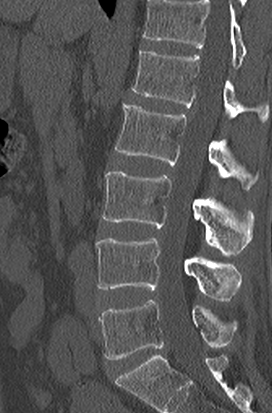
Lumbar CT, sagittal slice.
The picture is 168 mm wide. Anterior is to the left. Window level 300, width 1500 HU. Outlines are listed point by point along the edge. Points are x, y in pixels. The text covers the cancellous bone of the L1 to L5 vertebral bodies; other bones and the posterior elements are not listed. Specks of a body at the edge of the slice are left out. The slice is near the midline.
Position of the L1 vertebral body: outline (141, 52) (163, 58) (198, 59) (198, 71) (185, 81) (193, 86) (189, 104) (136, 92).
The L2 vertebral body is at outline (125, 107) (183, 117) (182, 134) (166, 137) (178, 146) (173, 162) (149, 154) (117, 151) (126, 124).
Position of the L3 vertebral body: outline (111, 173) (128, 178) (168, 180) (167, 194) (152, 198) (149, 203) (164, 206) (162, 225) (150, 221) (109, 221) (105, 218) (108, 202) (107, 175).
Position of the L4 vertebral body: outline (104, 240) (115, 243) (145, 243) (154, 239) (160, 253) (146, 263) (155, 270) (156, 285) (111, 286) (109, 289) (103, 289) (100, 286) (102, 263) (100, 248) (96, 244).
Position of the L5 vertebral body: outline (147, 301) (157, 307) (156, 321) (141, 324) (159, 328) (161, 344) (143, 346) (118, 355) (115, 359) (108, 358) (107, 337) (102, 315) (112, 313) (113, 310) (139, 310) (144, 308).
Findings: The slice shows the L1, L2, L3, L4 and L5 vertebral bodies. Lordosis from the top of L1 to the bottom of L5 measures about 25°.